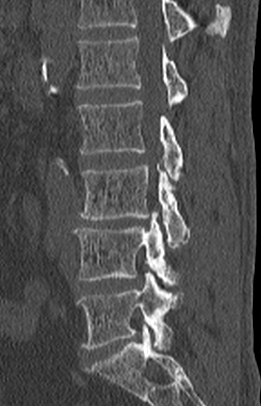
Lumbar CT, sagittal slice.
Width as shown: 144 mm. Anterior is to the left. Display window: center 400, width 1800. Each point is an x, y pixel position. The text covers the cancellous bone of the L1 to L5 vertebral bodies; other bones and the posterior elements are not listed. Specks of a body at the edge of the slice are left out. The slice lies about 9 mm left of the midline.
The slice shows the L1, L2, L3, L4 and L5 vertebral bodies. Trabecular attenuation: 140 HU at L1, 120 HU at L2, 120 HU at L3, 120 HU at L4 and 140 HU at L5.
{"L1 body": "(106, 64)", "L2 body": "(107, 127)", "L3 body": "(113, 194)", "L4 body": "(106, 252)", "L5 body": "(109, 314)"}